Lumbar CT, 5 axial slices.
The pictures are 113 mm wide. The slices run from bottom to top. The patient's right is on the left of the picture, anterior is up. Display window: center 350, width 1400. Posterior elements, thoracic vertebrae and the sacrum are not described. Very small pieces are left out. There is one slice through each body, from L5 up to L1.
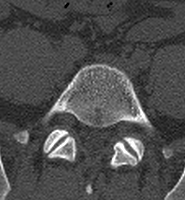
Image 1, axial: L5, about 210 HU.
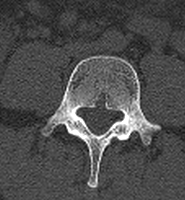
Image 2, axial: L4, about 190 HU.
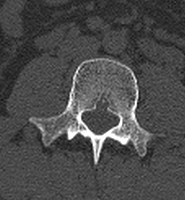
Image 3, axial: L3, about 200 HU.
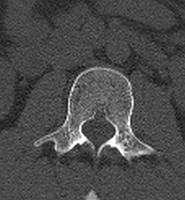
Image 4, axial: L2, about 180 HU.
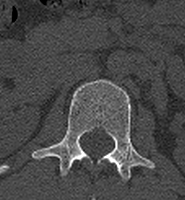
Image 5, axial: L1, about 190 HU.
Summary: Trabecular attenuation: 200 HU at L1, 200 HU at L2, 200 HU at L3, 210 HU at L4 and 210 HU at L5.